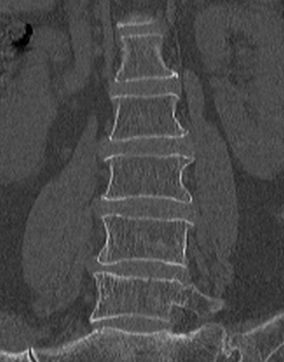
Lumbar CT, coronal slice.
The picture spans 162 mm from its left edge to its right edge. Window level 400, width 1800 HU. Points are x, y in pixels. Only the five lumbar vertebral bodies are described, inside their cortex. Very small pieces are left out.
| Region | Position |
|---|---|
| body of L1 | (142, 61) |
| body of L2 | (139, 116) |
| body of L3 | (133, 175) |
| body of L4 | (130, 238) |
| body of L5 | (119, 297) |
Lumbar vertebral bodies on this slice: L1, L2, L3, L4 and L5. Trabecular attenuation: 60 HU at L1, 40 HU at L2, 40 HU at L3, 50 HU at L4 and 60 HU at L5.